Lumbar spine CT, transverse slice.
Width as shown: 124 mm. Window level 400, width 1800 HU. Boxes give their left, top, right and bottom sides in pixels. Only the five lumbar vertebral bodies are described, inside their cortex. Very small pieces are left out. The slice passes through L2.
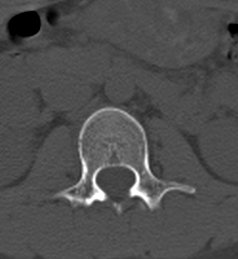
The L2 vertebral body is at box left=80, top=109, right=146, bottom=176.
Findings: The L2 vertebral body is shown. It measures about 34 mm across and 35 mm from front to back on this slice.